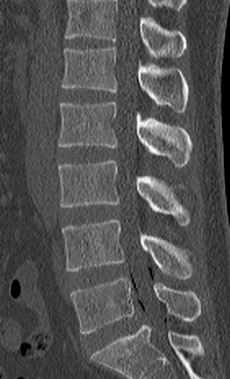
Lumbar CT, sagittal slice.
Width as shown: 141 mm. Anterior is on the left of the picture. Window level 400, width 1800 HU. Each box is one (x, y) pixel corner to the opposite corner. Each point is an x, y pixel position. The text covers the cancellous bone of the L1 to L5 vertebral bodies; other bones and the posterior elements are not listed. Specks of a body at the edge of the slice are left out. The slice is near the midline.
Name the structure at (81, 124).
The L2 body.
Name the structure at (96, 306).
The L5 body.
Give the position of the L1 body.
Box (62, 49) to (116, 90).
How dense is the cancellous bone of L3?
The cancellous bone of L3 measures about 200 HU.
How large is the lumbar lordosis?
Lordosis from the top of L1 to the bottom of L5 measures about 20°.